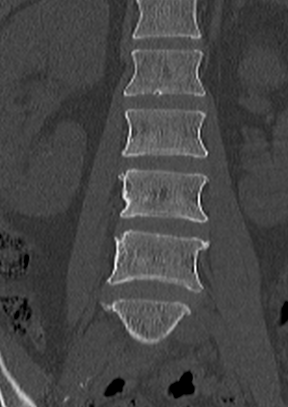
CT of the lumbar spine, coronal slice.
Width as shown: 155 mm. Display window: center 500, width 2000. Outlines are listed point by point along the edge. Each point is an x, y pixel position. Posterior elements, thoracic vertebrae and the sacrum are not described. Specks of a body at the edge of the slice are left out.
{"body of L1": "outline 142,50 199,52 196,77 204,93 143,91 127,94 127,88 137,76 135,52", "body of L2": "outline 139,109 202,113 198,139 205,156 172,153 127,156 131,137 131,123 127,114", "body of L3": "outline 139,171 202,174 204,181 198,192 198,206 204,221 185,217 124,217 124,211 129,207 126,178 130,172", "body of L4": "outline 131,232 199,240 203,246 194,253 199,289 155,275 113,282 119,246", "body of L5": "outline 120,301 176,303 187,310 164,335 145,340 128,327 115,307"}
The slice cuts through L1, L2, L3, L4 and L5. The cancellous bone measures about 200 HU at L1, 220 HU at L2, 250 HU at L3, 230 HU at L4 and 200 HU at L5.